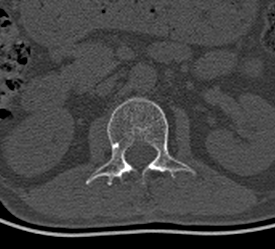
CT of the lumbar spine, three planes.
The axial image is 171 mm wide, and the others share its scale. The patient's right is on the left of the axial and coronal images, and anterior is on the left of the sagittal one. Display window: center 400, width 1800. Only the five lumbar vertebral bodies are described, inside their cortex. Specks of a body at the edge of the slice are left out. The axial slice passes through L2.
Image 1, axial: L2, about 140 HU.
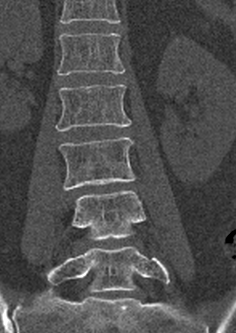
Image 2, coronal: L1, L2, L3, L4 and L5.
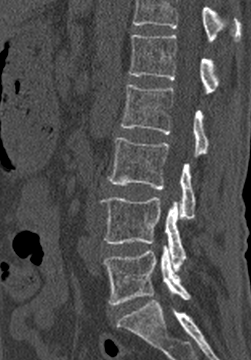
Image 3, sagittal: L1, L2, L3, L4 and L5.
- The cancellous bone measures about 130 HU at L1, 120 HU at L2, 120 HU at L3, 120 HU at L4 and 130 HU at L5.
- The angle between the upper endplate of L1 and the lower endplate of L5 is about 20°.
- Inside its endplates, L5 is about 28 mm high at the front, 20 mm centrally and 23 mm at the back.
- Inside its endplates, L2 is about 25 mm high at the front, 22 mm centrally and 26 mm at the back.